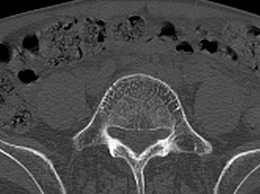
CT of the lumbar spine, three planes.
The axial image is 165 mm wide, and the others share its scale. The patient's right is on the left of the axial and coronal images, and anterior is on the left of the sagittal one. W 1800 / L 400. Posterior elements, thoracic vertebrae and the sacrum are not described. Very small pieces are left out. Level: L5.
Image 1, axial: L5, about 110 HU.
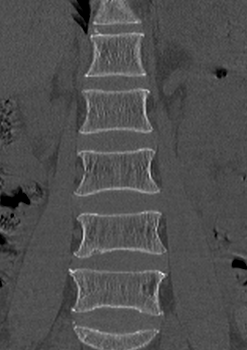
Image 2, coronal: L1, L2, L3, L4 and L5.
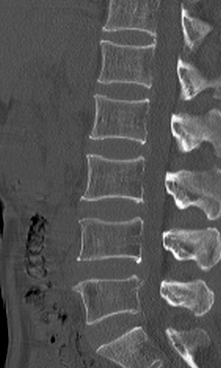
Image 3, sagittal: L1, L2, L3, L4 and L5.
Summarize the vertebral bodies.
- Trabecular attenuation: 110 HU at L1, 100 HU at L2, 90 HU at L3, 90 HU at L4 and 100 HU at L5.
- The angle between the upper endplate of L1 and the lower endplate of L5 is about 20°.
- Inside its endplates, L3 is about 28 mm high at the front, 22 mm centrally and 25 mm at the back.
- Inside its endplates, L2 is about 27 mm high at the front, 22 mm centrally and 25 mm at the back.